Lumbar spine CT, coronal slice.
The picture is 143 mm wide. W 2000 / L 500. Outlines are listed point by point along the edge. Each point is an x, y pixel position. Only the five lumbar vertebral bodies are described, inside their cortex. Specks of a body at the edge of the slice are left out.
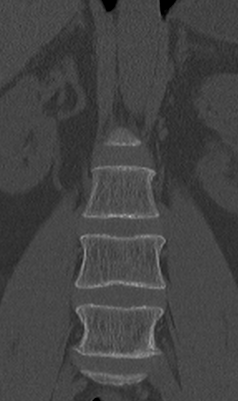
The slice shows the L2, L3, L4 and L5 vertebral bodies.
L2 vertebral body: outline (119, 136) (128, 136) (134, 139) (135, 144) (125, 145) (111, 144) (114, 141) (114, 139) (116, 139).
L3 vertebral body: outline (100, 167) (147, 169) (148, 194) (157, 214) (147, 219) (88, 217) (85, 213) (97, 185) (95, 169).
Position of the L4 vertebral body: outline (85, 235) (107, 239) (160, 236) (163, 242) (156, 265) (162, 287) (142, 287) (134, 282) (78, 286) (85, 263).
The L5 vertebral body is at outline (84, 305) (160, 308) (162, 313) (152, 327) (152, 354) (146, 357) (125, 353) (83, 354) (81, 350) (85, 349) (78, 348) (86, 337) (86, 327) (79, 314) (79, 307).